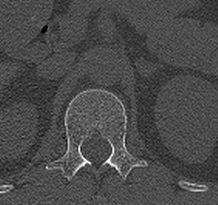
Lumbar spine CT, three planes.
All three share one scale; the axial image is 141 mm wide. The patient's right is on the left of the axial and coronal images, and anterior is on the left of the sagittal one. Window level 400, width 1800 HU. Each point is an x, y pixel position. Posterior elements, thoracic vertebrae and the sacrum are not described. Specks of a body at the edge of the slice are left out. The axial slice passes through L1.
Image 1, axial: L1 body at (92, 111).
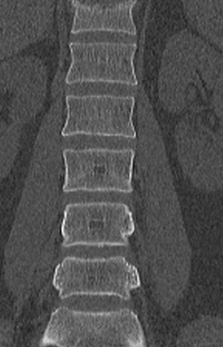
Image 2, coronal: L1 body at (109, 62); L2 body at (106, 114); L3 body at (80, 163); L4 body at (118, 222); L5 body at (114, 276).
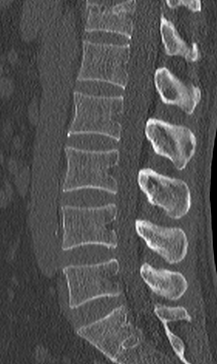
Image 3, sagittal: L1 body at (101, 62); L2 body at (93, 115); L3 body at (85, 169); L4 body at (82, 225); L5 body at (85, 282).
The cancellous bone measures about 140 HU at L1, 130 HU at L2, 130 HU at L3, 130 HU at L4 and 140 HU at L5. Lordosis from the top of L1 to the bottom of L5 measures about 20°. Inside its endplates, L5 is about 27 mm high at the front, 19 mm centrally and 22 mm at the back. Inside its endplates, L1 is about 26 mm high at the front, 22 mm centrally and 25 mm at the back.